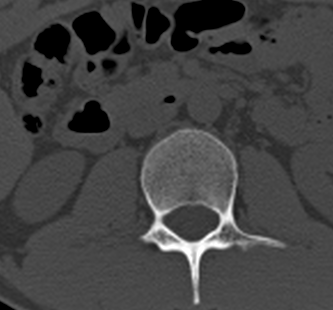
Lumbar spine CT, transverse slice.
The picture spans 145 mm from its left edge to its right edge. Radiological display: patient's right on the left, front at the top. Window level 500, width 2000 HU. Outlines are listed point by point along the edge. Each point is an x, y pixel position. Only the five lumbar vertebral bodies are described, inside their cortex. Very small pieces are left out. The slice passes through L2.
- The slice cuts through the L2 vertebral body.
- It measures about 39 mm across and 35 mm from front to back on this slice.
The body of L2 is at outline (179, 131) (203, 131) (234, 158) (234, 192) (226, 214) (190, 202) (158, 211) (147, 198) (145, 158).